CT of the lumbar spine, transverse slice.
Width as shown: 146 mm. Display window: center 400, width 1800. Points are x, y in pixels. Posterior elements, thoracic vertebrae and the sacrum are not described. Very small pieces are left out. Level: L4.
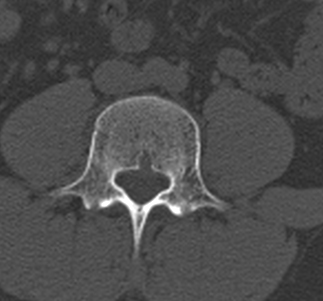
The L4 vertebral body is shown. Here it is about 48 mm across and 38 mm from front to back. The cancellous bone of L4 measures about 200 HU.
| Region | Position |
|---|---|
| body of L4 | (137, 126) |